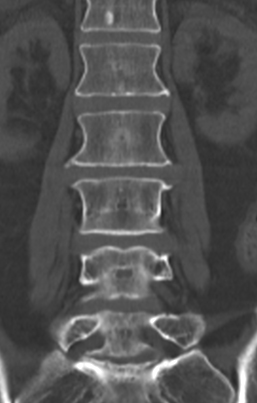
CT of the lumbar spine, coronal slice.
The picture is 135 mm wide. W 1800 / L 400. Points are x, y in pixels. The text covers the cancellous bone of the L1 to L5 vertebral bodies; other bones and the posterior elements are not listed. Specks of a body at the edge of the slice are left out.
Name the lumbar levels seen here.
L1, L2, L3, L4 and L5.
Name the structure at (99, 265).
The L4 vertebral body.
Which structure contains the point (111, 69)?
The L1 vertebral body.
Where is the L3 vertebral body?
(101, 196).
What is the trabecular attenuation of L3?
Mean attenuation inside L3: about 160 HU.